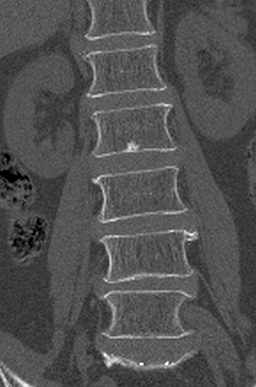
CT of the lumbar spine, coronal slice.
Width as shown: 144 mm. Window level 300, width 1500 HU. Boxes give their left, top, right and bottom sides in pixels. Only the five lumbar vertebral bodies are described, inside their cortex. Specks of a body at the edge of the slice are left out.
Position of the L1 vertebral body: box left=85, top=47, right=164, bottom=95.
L2 vertebral body: box left=94, top=106, right=175, bottom=156.
L3 vertebral body: box left=98, top=168, right=184, bottom=221.
Position of the L4 vertebral body: box left=104, top=232, right=191, bottom=282.
L5 vertebral body: box left=106, top=291, right=188, bottom=337.
- The slice shows the L1, L2, L3, L4 and L5 vertebral bodies.
- Trabecular attenuation: 50 HU at L1, 40 HU at L2, 40 HU at L3, 40 HU at L4 and 40 HU at L5.